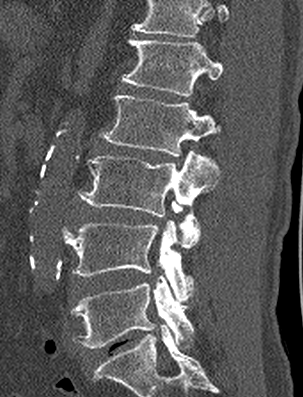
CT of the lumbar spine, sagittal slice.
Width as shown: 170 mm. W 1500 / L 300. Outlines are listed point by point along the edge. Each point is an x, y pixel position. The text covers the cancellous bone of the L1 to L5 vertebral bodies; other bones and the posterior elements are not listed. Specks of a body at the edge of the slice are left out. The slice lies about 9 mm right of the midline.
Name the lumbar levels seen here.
L1, L2, L3, L4 and L5.
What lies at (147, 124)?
The body of L2.
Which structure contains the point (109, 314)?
The body of L5.
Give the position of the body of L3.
Outline 99,158 138,160 149,167 172,165 171,181 162,196 163,215 131,206 96,206 90,196 99,189 101,176 94,170.
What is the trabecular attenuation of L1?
Mean attenuation inside L1: about 170 HU.